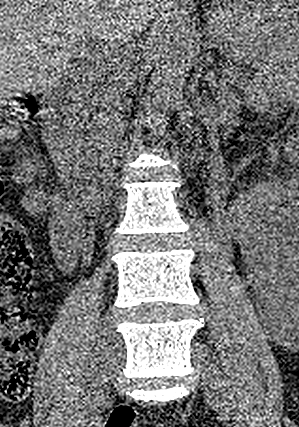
Lumbar spine CT, coronal slice.
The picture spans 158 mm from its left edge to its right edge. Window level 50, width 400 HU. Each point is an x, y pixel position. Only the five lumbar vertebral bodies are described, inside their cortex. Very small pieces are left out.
The L2 vertebral body is at (143, 161).
L3 vertebral body: (150, 209).
L4 vertebral body: (153, 275).
L5 vertebral body: (161, 347).
- Lumbar vertebral bodies on this slice: L2, L3, L4 and L5.
- The cancellous bone measures about 200 HU at L3, 220 HU at L4 and 240 HU at L5.